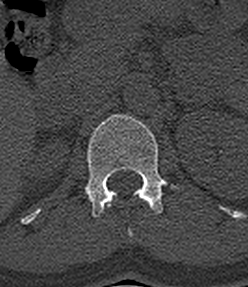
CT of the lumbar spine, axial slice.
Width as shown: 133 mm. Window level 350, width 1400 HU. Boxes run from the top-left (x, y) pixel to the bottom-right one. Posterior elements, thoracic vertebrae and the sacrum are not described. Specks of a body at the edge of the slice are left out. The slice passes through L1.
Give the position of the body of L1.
Box (89, 117) to (156, 180).
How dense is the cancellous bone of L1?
The cancellous bone of L1 measures about 210 HU.